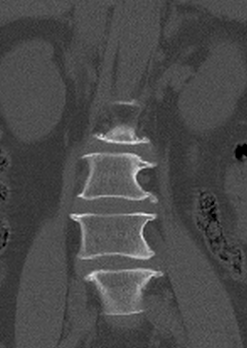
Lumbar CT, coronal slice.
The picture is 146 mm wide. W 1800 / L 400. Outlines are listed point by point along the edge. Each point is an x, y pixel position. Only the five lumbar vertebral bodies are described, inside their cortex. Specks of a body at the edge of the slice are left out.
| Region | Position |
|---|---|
| body of L2 | outline (119, 131) (130, 133) (133, 141) (125, 142) (111, 141) (106, 139) (106, 136) (111, 136) |
| body of L3 | outline (89, 155) (133, 156) (143, 162) (144, 165) (133, 175) (143, 196) (137, 199) (118, 195) (104, 195) (91, 199) (83, 197) (92, 172) |
| body of L4 | outline (83, 215) (148, 215) (150, 217) (141, 229) (141, 237) (152, 255) (144, 258) (125, 253) (102, 253) (89, 258) (82, 257) (84, 229) (80, 217) |
| body of L5 | outline (119, 270) (152, 272) (138, 290) (135, 301) (137, 309) (131, 313) (111, 312) (105, 292) (92, 276) (99, 272) |
The slice cuts through L2, L3, L4 and L5. Trabecular attenuation: 140 HU at L3, 120 HU at L4 and 150 HU at L5.